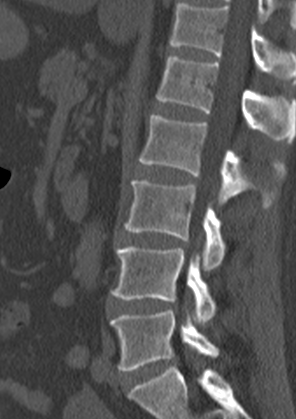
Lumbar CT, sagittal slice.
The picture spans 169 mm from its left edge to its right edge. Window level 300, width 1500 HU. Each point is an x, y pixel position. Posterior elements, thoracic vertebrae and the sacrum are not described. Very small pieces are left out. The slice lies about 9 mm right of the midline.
Lumbar vertebral bodies on this slice: L1, L2, L3, L4 and L5. The cancellous bone measures about 190 HU at L1, 190 HU at L2, 170 HU at L3, 160 HU at L4 and 170 HU at L5.
The L1 body is at (185, 82).
L2 body: (175, 143).
The L3 body is at (162, 208).
The L4 body is at (145, 273).
L5 body: (145, 337).